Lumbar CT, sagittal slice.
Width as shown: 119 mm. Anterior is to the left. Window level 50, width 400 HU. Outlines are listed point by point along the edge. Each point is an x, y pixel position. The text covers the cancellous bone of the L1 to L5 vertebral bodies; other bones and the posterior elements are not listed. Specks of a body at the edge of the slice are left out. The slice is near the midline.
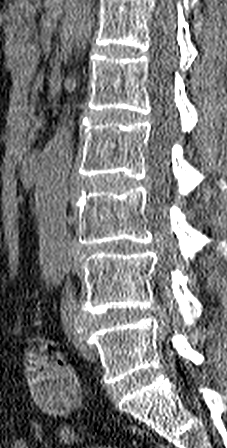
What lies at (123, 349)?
The body of L5.
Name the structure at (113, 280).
The body of L4.
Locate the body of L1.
Outline 95,57 125,62 146,61 141,84 146,95 146,112 125,106 93,108.
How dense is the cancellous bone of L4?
Trabecular attenuation at L4 is about 80 HU.
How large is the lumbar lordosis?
The angle between the upper endplate of L1 and the lower endplate of L5 is about 25°.